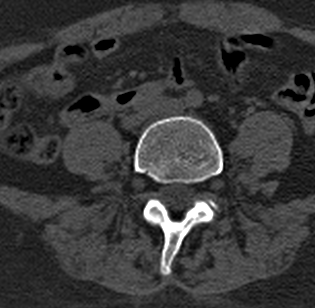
Lumbar spine CT, axial slice.
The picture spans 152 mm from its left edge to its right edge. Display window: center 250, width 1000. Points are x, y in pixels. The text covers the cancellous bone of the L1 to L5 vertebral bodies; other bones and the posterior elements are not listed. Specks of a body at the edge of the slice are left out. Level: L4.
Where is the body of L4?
(179, 149).
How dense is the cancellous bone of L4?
Mean attenuation inside L4: about 140 HU.